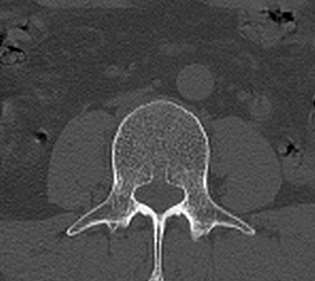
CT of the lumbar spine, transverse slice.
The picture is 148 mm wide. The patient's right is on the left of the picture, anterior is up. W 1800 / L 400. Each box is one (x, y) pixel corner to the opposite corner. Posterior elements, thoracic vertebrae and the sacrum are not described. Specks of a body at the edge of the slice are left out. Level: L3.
The slice cuts through the L3 vertebral body. Cross-sectional area of the cancellous bone of L3: about 14.2 cm². Mean attenuation inside L3: about 130 HU.
The L3 body is at box (114, 101) to (207, 194).